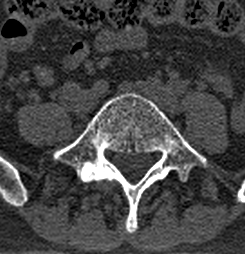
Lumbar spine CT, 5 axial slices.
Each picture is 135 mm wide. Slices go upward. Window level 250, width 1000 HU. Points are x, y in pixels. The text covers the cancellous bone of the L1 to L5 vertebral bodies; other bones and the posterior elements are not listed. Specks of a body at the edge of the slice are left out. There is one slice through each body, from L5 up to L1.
Image 1, axial: L5 body at (129, 122).
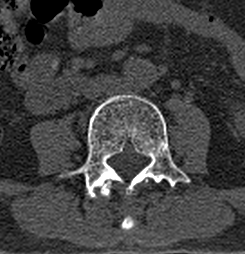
Image 2, axial: L4 body at (124, 119).
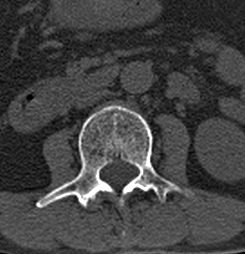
Image 3, axial: L3 body at (113, 132).
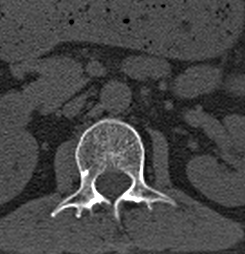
Image 4, axial: L2 body at (107, 143).
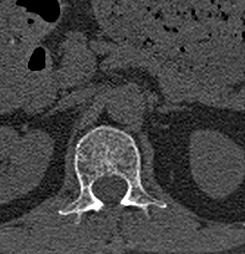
Image 5, axial: L1 body at (104, 150).
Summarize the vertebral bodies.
- Trabecular attenuation: 130 HU at L1, 120 HU at L2, 120 HU at L3, 120 HU at L4 and 130 HU at L5.